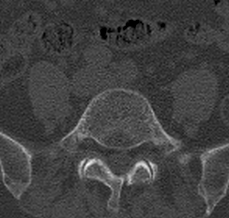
Lumbar spine CT, 5 axial slices.
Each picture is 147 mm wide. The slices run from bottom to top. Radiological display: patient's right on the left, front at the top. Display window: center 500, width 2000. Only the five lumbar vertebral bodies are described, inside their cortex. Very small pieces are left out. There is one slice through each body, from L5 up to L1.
Image 1, axial: L5, about 100 HU.
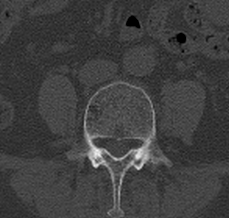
Image 2, axial: L4, about 80 HU.
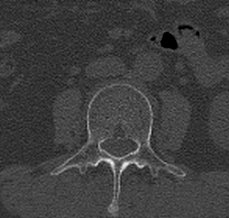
Image 3, axial: L3, about 90 HU.
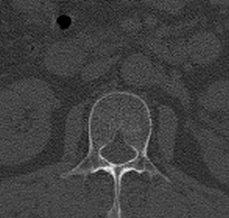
Image 4, axial: L2, about 90 HU.
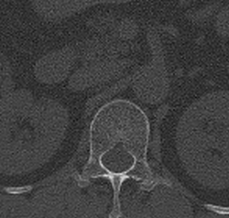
Image 5, axial: L1, about 110 HU.
The cancellous bone measures about 80 HU at L1, 80 HU at L2, 80 HU at L3, 80 HU at L4 and 90 HU at L5.